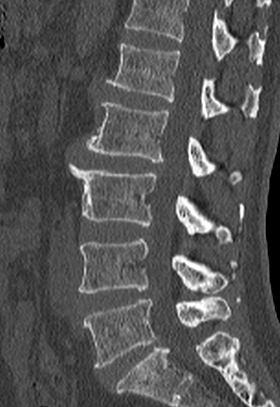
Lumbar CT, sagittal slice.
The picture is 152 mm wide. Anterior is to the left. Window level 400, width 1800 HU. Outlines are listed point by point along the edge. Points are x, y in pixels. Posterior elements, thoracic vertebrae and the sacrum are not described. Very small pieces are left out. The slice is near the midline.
The slice shows the L1, L2, L3, L4 and L5 vertebral bodies. Lordosis from the top of L1 to the bottom of L5 measures about 35°.
The body of L1 is at outline 123,47 156,53 178,53 171,76 173,90 170,99 153,92 127,90 115,83 123,67.
The body of L2 is at outline 107,104 131,112 167,114 158,137 159,161 140,154 110,154 91,146 104,134.
The body of L3 is at outline 89,172 154,176 150,193 134,198 149,208 149,223 90,218 84,209.
The body of L4 is at outline 141,242 145,245 145,253 137,267 143,270 143,288 111,286 82,291 88,263 83,246 128,246.
The body of L5 is at outline 141,301 150,301 147,324 154,339 126,349 99,367 99,349 86,320 93,314 129,308.